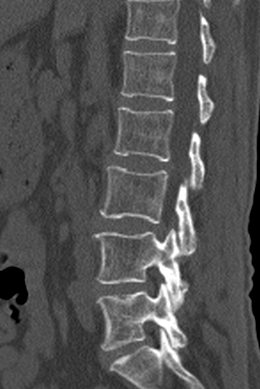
Lumbar spine CT, sagittal slice.
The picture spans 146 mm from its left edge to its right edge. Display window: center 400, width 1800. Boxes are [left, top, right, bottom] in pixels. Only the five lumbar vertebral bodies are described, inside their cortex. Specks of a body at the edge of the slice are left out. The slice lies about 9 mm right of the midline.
The slice shows the L1, L2, L3, L4 and L5 vertebral bodies. The cancellous bone measures about 160 HU at L1, 130 HU at L2, 130 HU at L3, 120 HU at L4 and 210 HU at L5.
Position of the L1 body: box [124, 53, 174, 98].
L2 body: box [117, 110, 171, 160].
L3 body: box [104, 168, 165, 221].
The L4 body is at box [100, 234, 156, 282].
Position of the L5 body: box [100, 294, 149, 349].